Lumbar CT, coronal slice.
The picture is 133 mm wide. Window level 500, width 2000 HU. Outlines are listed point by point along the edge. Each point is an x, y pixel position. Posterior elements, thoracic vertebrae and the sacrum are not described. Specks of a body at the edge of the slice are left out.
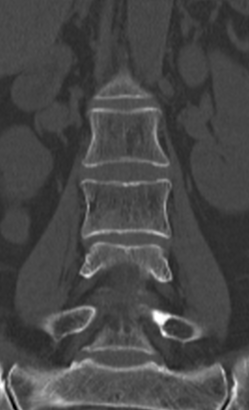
Position of the L1 body: outline 116,83 126,83 138,90 139,94 136,96 104,97 103,92.
Position of the L2 body: outline 149,111 154,112 154,137 166,164 145,160 85,163 95,140 95,112 127,115.
L3 body: outline 87,181 125,186 167,181 170,185 164,199 167,233 152,229 103,229 85,235 89,213 89,200 84,187.
L4 body, in 2 parts: outline 101,244 117,246 124,250 124,256 113,260 109,264 102,264 94,271 88,272 88,258 94,247; outline 142,246 155,246 159,250 160,255 166,263 166,267 168,269 167,276 159,277 151,269 147,268 141,262 133,260 127,254 132,248 139,248.
L5 body: outline 114,333 116,335 121,334 127,336 137,334 144,340 148,346 148,350 135,349 132,347 129,349 94,348 103,337.
The slice shows the L1, L2, L3, L4 and L5 vertebral bodies.